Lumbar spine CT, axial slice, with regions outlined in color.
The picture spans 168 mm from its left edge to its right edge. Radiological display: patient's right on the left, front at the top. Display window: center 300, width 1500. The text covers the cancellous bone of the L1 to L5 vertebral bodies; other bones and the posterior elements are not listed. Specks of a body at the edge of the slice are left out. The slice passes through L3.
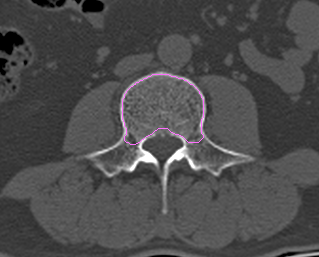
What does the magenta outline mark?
The cancellous bone of the body of L3. Trabecular attenuation at L3 is about 130 HU.